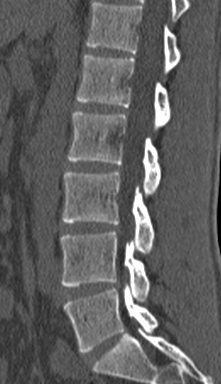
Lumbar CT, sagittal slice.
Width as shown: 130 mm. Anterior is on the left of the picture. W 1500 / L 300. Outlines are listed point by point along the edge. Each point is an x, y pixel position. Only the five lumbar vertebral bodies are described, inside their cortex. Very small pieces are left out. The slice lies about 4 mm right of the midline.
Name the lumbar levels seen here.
L1, L2, L3, L4 and L5.
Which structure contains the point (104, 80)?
The body of L1.
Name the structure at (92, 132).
The body of L2.
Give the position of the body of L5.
Outline 113,291 117,294 115,307 121,330 87,349 81,349 81,340 74,320 66,306 71,301 96,298.
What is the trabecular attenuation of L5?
Trabecular attenuation at L5 is about 220 HU.
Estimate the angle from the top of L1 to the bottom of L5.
The angle between the upper endplate of L1 and the lower endplate of L5 is about 35°.